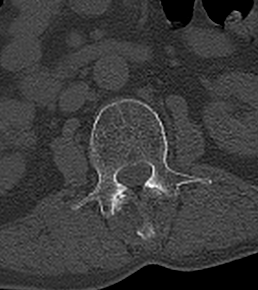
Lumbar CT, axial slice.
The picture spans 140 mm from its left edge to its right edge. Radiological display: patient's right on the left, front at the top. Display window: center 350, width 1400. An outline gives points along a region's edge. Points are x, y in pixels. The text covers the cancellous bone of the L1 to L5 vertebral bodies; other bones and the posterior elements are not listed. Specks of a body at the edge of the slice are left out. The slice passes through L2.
The L2 vertebral body is shown. Cross-sectional area of the cancellous bone of L2: about 11.8 cm². Trabecular attenuation at L2 is about 40 HU.
L2 body: outline 120,101 140,103 156,116 164,137 164,161 160,168 146,160 128,161 106,178 93,161 93,134 105,109.